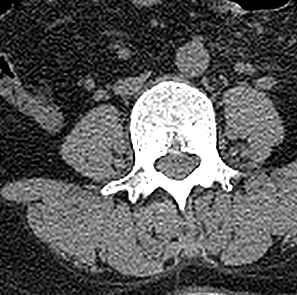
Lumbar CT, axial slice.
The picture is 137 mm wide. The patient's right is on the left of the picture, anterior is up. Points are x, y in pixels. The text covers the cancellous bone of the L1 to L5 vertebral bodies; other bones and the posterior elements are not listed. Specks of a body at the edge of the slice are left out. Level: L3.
Position of the L3 vertebral body: (169, 114).
- The slice cuts through the L3 vertebral body.
- Here it is about 37 mm across and 34 mm from front to back.